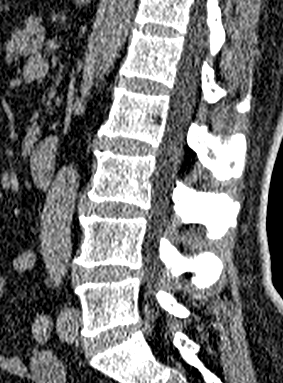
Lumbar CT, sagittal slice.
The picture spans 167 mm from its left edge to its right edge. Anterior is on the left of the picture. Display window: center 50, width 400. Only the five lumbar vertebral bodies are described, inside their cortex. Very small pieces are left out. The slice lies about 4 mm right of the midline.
Findings: Lumbar vertebral bodies on this slice: L1, L2, L3, L4 and L5. Inside its endplates, L2 is about 28 mm high at the front, 25 mm centrally and 28 mm at the back.